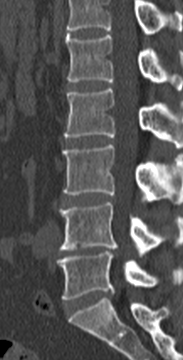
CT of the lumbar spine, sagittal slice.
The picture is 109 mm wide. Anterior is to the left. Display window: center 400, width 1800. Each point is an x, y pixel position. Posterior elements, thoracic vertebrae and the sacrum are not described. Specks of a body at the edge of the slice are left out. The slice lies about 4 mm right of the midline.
Lumbar vertebral bodies on this slice: L1, L2, L3, L4 and L5. The cancellous bone measures about 210 HU at L1, 200 HU at L2, 190 HU at L3, 200 HU at L4 and 170 HU at L5. The angle between the upper endplate of L1 and the lower endplate of L5 is about 10°. Inside its endplates, L1 is about 24 mm high at the front, 23 mm centrally and 25 mm at the back.
{"L1 vertebral body": "(87, 56)", "L2 vertebral body": "(87, 116)", "L3 vertebral body": "(87, 171)", "L4 vertebral body": "(87, 226)", "L5 vertebral body": "(84, 274)"}